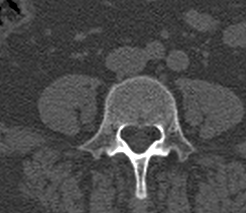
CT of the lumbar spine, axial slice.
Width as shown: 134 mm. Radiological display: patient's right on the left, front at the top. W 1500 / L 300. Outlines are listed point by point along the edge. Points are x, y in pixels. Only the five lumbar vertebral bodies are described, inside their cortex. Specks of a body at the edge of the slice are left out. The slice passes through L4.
Position of the body of L4: outline 138,77 157,82 168,91 175,101 173,129 151,123 128,123 118,129 103,124 111,92.
The L4 vertebral body is shown. It measures about 39 mm across and 28 mm from front to back on this slice.